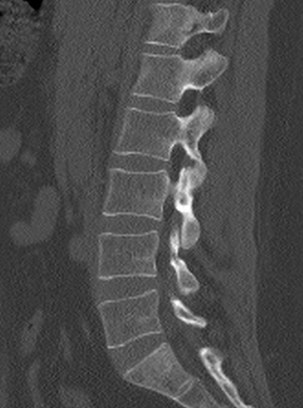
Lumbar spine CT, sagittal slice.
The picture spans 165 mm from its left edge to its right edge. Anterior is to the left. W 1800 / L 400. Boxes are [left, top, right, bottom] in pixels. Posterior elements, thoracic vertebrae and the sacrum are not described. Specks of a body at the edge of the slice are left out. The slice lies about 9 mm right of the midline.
Findings: Lumbar vertebral bodies on this slice: L1, L2, L3, L4 and L5.
Body of L1: box [135, 56, 187, 102].
Position of the body of L2: box [116, 110, 180, 159].
Body of L3: box [106, 170, 166, 218].
Body of L4: box [100, 232, 156, 279].
Body of L5: box [101, 291, 159, 347].